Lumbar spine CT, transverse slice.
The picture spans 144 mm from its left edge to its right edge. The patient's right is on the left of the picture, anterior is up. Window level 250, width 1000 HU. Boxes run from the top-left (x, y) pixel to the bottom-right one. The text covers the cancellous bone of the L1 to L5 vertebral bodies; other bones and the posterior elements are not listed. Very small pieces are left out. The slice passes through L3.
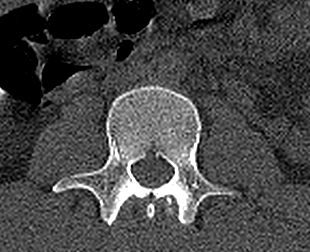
- The L3 vertebral body is shown.
- Here it is about 41 mm across and 39 mm from front to back.
- Trabecular attenuation at L3 is about 260 HU.
The L3 vertebral body is at box (109, 87) to (197, 171).